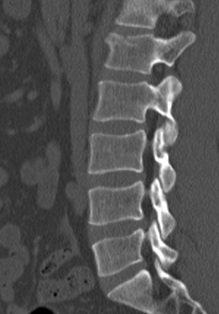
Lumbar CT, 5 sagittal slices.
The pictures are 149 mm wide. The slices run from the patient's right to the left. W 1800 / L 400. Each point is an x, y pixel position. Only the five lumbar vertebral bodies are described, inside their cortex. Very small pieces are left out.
Image 1, 12 mm right of the midline: L1 body at (138, 53); L2 body at (118, 101); L3 body at (108, 152); L4 body at (107, 204); L5 body at (113, 254).
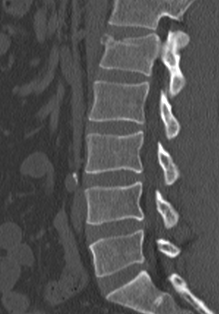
Image 2, 6 mm right of the midline: L1 body at (135, 54); L2 body at (113, 102); L3 body at (105, 152); L4 body at (104, 204); L5 body at (111, 254).
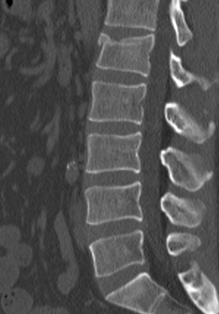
Image 3, near the midline: L1 body at (131, 54); L2 body at (111, 102); L3 body at (106, 152); L4 body at (105, 203); L5 body at (110, 254).
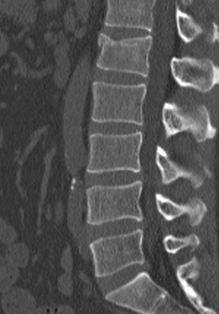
Image 4, 6 mm left of the midline: L1 body at (130, 55); L2 body at (112, 103); L3 body at (108, 152); L4 body at (106, 203); L5 body at (110, 254).
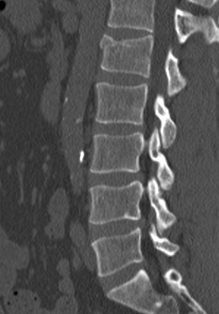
Image 5, 12 mm left of the midline: L1 body at (131, 56); L2 body at (116, 104); L3 body at (112, 152); L4 body at (109, 202); L5 body at (114, 252).
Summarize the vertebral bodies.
The cancellous bone measures about 200 HU at L1, 170 HU at L2, 160 HU at L3, 170 HU at L4 and 190 HU at L5. The angle between the upper endplate of L1 and the lower endplate of L5 is about 20°. Inside its endplates, L3 is about 26 mm high at the front, 21 mm centrally and 24 mm at the back. Inside its endplates, L1 is about 22 mm high at the front, 19 mm centrally and 25 mm at the back.